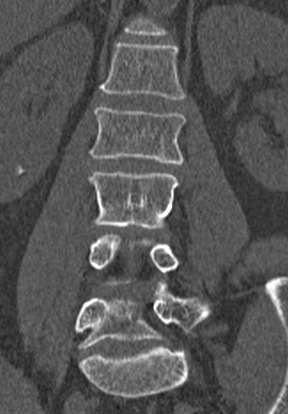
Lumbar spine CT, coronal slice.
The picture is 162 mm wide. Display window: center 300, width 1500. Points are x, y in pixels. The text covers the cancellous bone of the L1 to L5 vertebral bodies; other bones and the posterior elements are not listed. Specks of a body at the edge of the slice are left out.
The slice shows the L1, L2, L3, L4 and L5 vertebral bodies. Trabecular attenuation: 120 HU at L1, 120 HU at L2 and 110 HU at L3.
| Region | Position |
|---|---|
| body of L1 | (137, 69) |
| body of L2 | (149, 135) |
| body of L3 | (115, 189) |
| body of L4 | (101, 252); (160, 254) |
| body of L5 | (93, 313); (124, 328) |